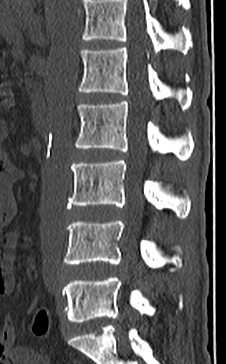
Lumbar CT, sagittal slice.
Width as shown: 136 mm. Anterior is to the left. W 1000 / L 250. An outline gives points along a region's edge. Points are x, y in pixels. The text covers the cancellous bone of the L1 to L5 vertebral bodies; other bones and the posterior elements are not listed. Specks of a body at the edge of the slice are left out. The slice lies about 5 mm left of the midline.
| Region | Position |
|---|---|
| body of L1 | outline 83,51 124,51 126,92 81,91 86,77 |
| body of L2 | outline 117,104 126,105 123,126 126,148 78,146 83,133 83,116 79,107 103,108 |
| body of L3 | outline 75,164 122,164 123,177 112,185 121,190 123,203 72,204 76,195 |
| body of L4 | outline 74,224 121,224 116,243 118,262 88,259 68,264 |
| body of L5 | outline 113,280 118,281 114,295 115,315 97,314 79,322 71,320 72,305 68,294 70,285 107,284 |
Lumbar vertebral bodies on this slice: L1, L2, L3, L4 and L5. Trabecular attenuation: 280 HU at L1, 260 HU at L2, 250 HU at L3, 260 HU at L4 and 310 HU at L5. The angle between the upper endplate of L1 and the lower endplate of L5 is under 10°.